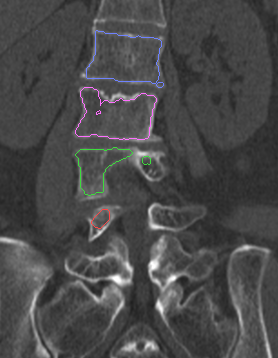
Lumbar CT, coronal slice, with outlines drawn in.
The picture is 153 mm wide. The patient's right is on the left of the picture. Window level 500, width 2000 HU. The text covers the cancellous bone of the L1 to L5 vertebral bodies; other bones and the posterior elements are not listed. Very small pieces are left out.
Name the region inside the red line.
The L4 body.
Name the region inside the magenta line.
The cancellous bone of the L2 body. Mean attenuation inside L2: about 130 HU.
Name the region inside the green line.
The L3 body.
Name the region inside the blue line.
The L1 body. Trabecular attenuation at L1 is about 120 HU.